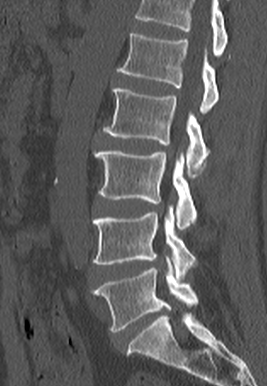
Lumbar CT, sagittal slice.
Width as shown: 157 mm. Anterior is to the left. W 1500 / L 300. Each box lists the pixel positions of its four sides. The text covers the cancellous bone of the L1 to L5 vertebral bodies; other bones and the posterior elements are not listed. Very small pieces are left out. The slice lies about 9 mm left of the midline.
- Lumbar vertebral bodies on this slice: L1, L2, L3, L4 and L5.
- Trabecular attenuation: 170 HU at L1, 170 HU at L2, 190 HU at L3, 200 HU at L4 and 210 HU at L5.
L1 vertebral body: box left=123, top=35, right=185, bottom=85.
The L2 vertebral body is at box left=111, top=90, right=175, bottom=144.
Position of the L3 vertebral body: box left=103, top=152, right=163, bottom=202.
L4 vertebral body: box left=98, top=213, right=156, bottom=264.
The L5 vertebral body is at box left=99, top=270, right=162, bottom=331.